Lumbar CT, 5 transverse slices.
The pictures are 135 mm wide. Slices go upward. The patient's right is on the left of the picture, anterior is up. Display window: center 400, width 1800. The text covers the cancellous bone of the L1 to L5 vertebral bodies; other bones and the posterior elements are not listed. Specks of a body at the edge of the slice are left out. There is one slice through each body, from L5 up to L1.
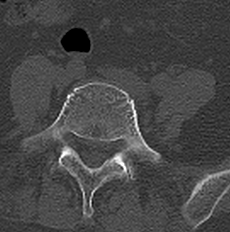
Image 1, axial: L5, about 130 HU.
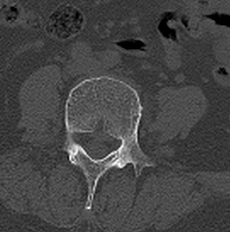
Image 2, axial: L4, about 110 HU.
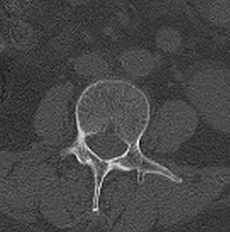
Image 3, axial: L3, about 100 HU.
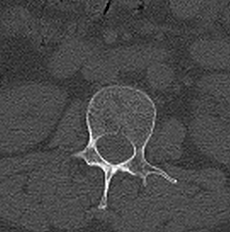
Image 4, axial: L2, about 100 HU.
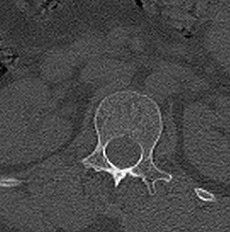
Image 5, axial: L1, about 100 HU.
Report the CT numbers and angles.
Summary: Trabecular attenuation: 100 HU at L1, 90 HU at L2, 90 HU at L3, 100 HU at L4 and 110 HU at L5.